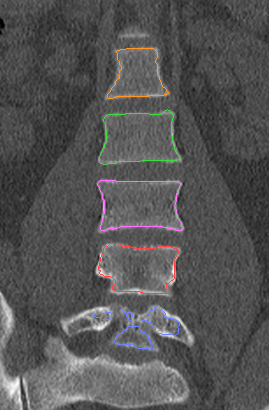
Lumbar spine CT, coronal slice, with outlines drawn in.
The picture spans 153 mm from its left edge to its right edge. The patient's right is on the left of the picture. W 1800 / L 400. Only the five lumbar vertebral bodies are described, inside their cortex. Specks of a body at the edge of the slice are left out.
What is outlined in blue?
The cancellous bone of the L5 vertebral body.
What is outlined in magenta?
The cancellous bone of the L3 vertebral body.
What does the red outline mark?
The cancellous bone of the L4 vertebral body. Trabecular attenuation at L4 is about 200 HU.
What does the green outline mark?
The cancellous bone of the L2 vertebral body. Trabecular attenuation at L2 is about 180 HU.
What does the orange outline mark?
The L1 vertebral body.